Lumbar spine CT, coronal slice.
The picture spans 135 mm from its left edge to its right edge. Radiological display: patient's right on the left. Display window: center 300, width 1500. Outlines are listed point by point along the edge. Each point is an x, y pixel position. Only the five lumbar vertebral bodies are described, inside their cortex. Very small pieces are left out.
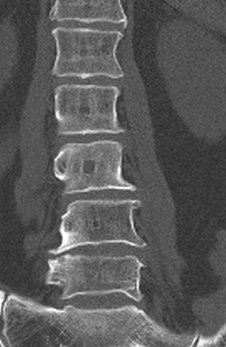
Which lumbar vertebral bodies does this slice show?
L1, L2, L3, L4 and L5.
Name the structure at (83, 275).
The L5 body.
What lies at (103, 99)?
The L2 body.
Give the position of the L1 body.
Outline 59,28 119,33 114,57 121,75 57,74 59,48 55,31, except outline 79,47 90,49 91,55 78,60 75,58 75,50.
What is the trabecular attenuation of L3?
Trabecular attenuation at L3 is about 250 HU.